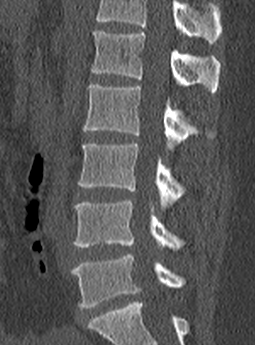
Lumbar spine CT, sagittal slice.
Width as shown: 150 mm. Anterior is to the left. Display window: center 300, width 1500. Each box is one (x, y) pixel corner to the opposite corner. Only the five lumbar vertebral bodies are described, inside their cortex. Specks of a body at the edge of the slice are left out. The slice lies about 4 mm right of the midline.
- The slice cuts through L1, L2, L3, L4 and L5.
- Inside its endplates, L3 is about 25 mm high at the front, 23 mm centrally and 26 mm at the back.
Body of L1: box (95, 32) to (143, 78).
Position of the body of L2: box (87, 86) to (139, 134).
Body of L3: box (80, 144) to (137, 188).
Body of L4: box (75, 202) to (131, 246).
The body of L5 is at box (76, 258) to (137, 307).